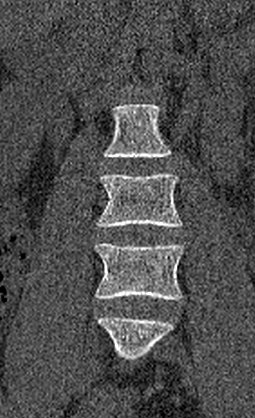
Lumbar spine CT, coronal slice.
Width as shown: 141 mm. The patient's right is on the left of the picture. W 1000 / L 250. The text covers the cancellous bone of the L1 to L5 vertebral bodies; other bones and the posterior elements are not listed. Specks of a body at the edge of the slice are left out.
- Lumbar vertebral bodies on this slice: L2, L3, L4 and L5.
- Trabecular attenuation: 220 HU at L2, 170 HU at L3, 210 HU at L4 and 250 HU at L5.